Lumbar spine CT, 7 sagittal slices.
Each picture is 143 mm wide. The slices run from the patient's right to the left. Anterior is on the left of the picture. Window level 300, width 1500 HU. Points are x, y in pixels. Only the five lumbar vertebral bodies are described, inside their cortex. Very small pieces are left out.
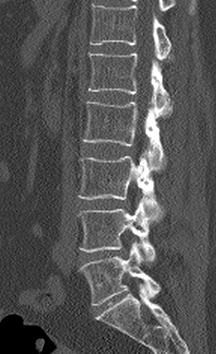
Image 1, 12 mm right of the midline: L1 vertebral body at (108, 72); L2 vertebral body at (106, 123); L3 vertebral body at (100, 178); L4 vertebral body at (102, 228); L5 vertebral body at (105, 276).
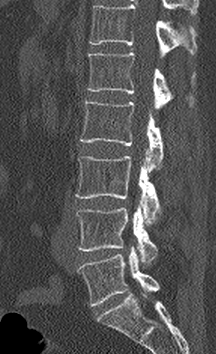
Image 2, 8 mm right of the midline: L1 vertebral body at (109, 72); L2 vertebral body at (105, 122); L3 vertebral body at (98, 177); L4 vertebral body at (99, 228); L5 vertebral body at (104, 278).
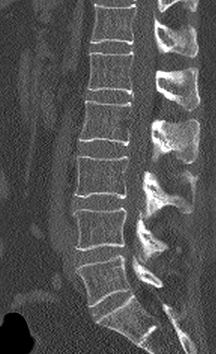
Image 3, 4 mm right of the midline: L1 vertebral body at (110, 71); L2 vertebral body at (103, 121); L3 vertebral body at (95, 176); L4 vertebral body at (96, 228); L5 vertebral body at (102, 278).
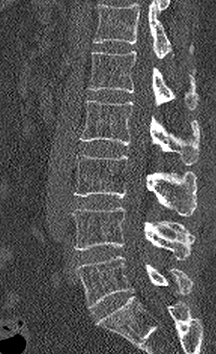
Image 4, near the midline: L1 vertebral body at (109, 70); L2 vertebral body at (105, 121); L3 vertebral body at (95, 175); L4 vertebral body at (93, 227); L5 vertebral body at (100, 279).
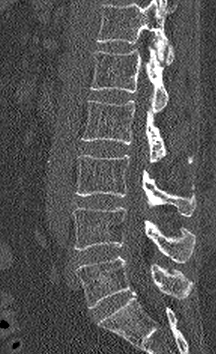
Image 5, 4 mm left of the midline: L1 vertebral body at (112, 70); L2 vertebral body at (106, 121); L3 vertebral body at (97, 175); L4 vertebral body at (94, 226); L5 vertebral body at (100, 279).
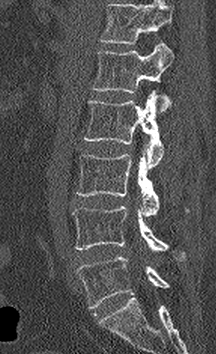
Image 6, 8 mm left of the midline: L1 vertebral body at (118, 71); L2 vertebral body at (109, 121); L3 vertebral body at (107, 175); L4 vertebral body at (94, 225); L5 vertebral body at (102, 279).
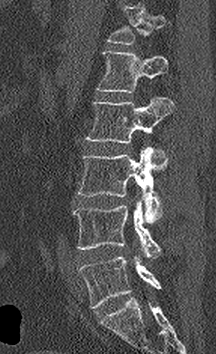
Image 7, 12 mm left of the midline: L1 vertebral body at (119, 78); L2 vertebral body at (115, 122); L3 vertebral body at (103, 175); L4 vertebral body at (96, 225); L5 vertebral body at (108, 278).
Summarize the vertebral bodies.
- Trabecular attenuation: 80 HU at L1, 70 HU at L2, 80 HU at L3, 70 HU at L4 and 100 HU at L5.
- The angle between the upper endplate of L1 and the lower endplate of L5 is about 25°.
- Inside its endplates, L1 is about 24 mm high at the front, 22 mm centrally and 23 mm at the back.
- Heights of L2 within the cortex: about 26 mm anterior, 22 mm central, 24 mm posterior.